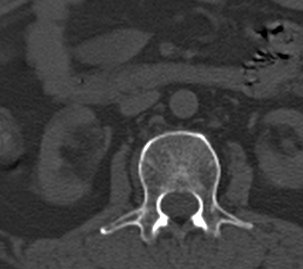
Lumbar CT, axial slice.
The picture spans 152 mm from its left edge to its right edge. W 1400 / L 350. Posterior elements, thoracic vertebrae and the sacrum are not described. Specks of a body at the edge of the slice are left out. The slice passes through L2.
The slice cuts through the L2 vertebral body. It measures about 39 mm across and 33 mm from front to back on this slice. Trabecular attenuation at L2 is about 150 HU.